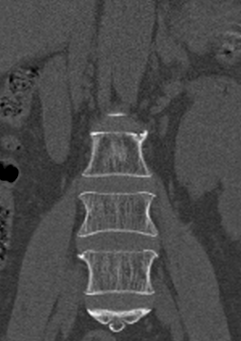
Lumbar CT, coronal slice.
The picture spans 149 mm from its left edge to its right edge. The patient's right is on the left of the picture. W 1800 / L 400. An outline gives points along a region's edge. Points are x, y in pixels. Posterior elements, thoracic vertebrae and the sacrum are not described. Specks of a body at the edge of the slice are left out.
Position of the L3 vertebral body: outline 98,133 129,133 136,138 148,175 86,176 96,149 94,135.
L4 vertebral body: outline 84,193 153,195 147,207 147,216 155,228 155,234 148,235 136,230 107,229 79,235 88,218 88,207 82,198.
The L5 vertebral body is at outline 87,251 152,251 155,254 147,270 151,293 137,290 88,293 92,270 83,255.
The slice cuts through L3, L4 and L5.